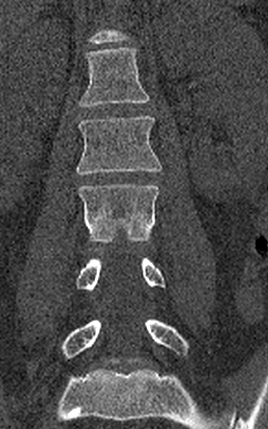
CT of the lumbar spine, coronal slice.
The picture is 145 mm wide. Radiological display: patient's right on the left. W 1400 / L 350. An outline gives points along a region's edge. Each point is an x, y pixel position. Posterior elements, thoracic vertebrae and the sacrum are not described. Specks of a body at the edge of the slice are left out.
- The slice shows the L1, L2, L3 and L4 vertebral bodies.
- Trabecular attenuation: 180 HU at L1, 180 HU at L2 and 230 HU at L3.
Position of the body of L1: outline (122, 49) (133, 51) (136, 81) (147, 99) (123, 99) (83, 105) (94, 73) (90, 53) (112, 53).
Body of L2: outline (97, 119) (150, 119) (147, 145) (160, 169) (79, 171) (86, 153) (81, 125).
The body of L3 is at outline (96, 186) (151, 186) (157, 189) (153, 202) (153, 222) (148, 225) (145, 238) (134, 237) (130, 213) (125, 208) (117, 206) (109, 211) (107, 237) (103, 240) (95, 238) (81, 190).
The body of L4 is at outline (88, 269) (95, 269) (96, 275) (93, 275) (92, 278) (86, 278) (85, 274).